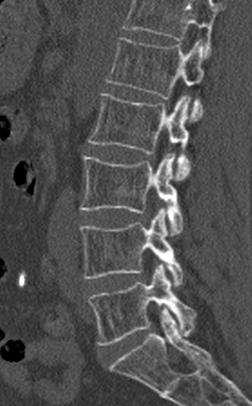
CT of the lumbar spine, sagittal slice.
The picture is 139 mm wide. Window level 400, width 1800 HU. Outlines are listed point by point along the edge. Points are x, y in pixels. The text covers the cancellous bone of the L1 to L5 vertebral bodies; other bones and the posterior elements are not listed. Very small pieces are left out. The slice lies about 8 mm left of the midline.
- The slice cuts through L1, L2, L3, L4 and L5.
- The cancellous bone measures about 80 HU at L1, 80 HU at L2, 70 HU at L3, 70 HU at L4 and 60 HU at L5.
Body of L1: outline 122,39 137,45 179,49 179,66 166,97 108,80.
Position of the body of L2: outline 105,95 137,106 163,105 152,150 92,141 101,125.
Position of the body of L3: outline 87,159 127,168 146,163 148,182 143,195 143,209 134,210 126,206 99,206 93,210 83,208 88,198.
Position of the body of L4: outline 134,224 139,224 145,234 145,243 139,255 139,269 113,270 87,277 88,256 83,230 93,228 120,231.
Position of the body of L5: outline 139,284 146,291 143,305 146,326 132,329 113,342 102,344 99,314 92,299 96,295 125,293.